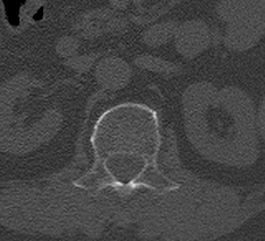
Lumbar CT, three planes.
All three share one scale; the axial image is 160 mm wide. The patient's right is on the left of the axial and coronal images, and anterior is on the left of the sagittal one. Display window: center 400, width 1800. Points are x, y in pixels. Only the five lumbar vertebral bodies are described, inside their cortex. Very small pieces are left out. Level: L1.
Image 1, axial: L1 body at (136, 132).
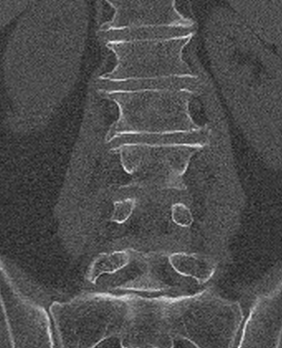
Image 2, coronal: L1 body at (138, 58); L2 body at (148, 111); L3 body at (176, 156); L4 body at (123, 209); L5 body at (117, 260).
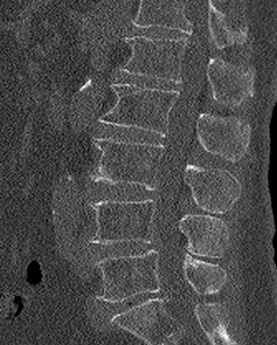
Image 3, sagittal: L1 body at (159, 57); L2 body at (144, 108); L3 body at (126, 162); L4 body at (125, 221); L5 body at (125, 276).
Trabecular attenuation: 60 HU at L1, 60 HU at L2, 70 HU at L3, 60 HU at L4 and 70 HU at L5. Lordosis from the top of L1 to the bottom of L5 measures about 20°. Inside its endplates, L1 is about 23 mm high at the front, 22 mm centrally and 26 mm at the back. Heights of L5 within the cortex: about 26 mm anterior, 22 mm central, 24 mm posterior.